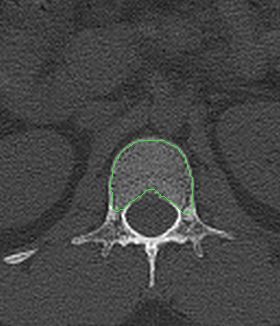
Lumbar CT, axial slice, with colored outlines.
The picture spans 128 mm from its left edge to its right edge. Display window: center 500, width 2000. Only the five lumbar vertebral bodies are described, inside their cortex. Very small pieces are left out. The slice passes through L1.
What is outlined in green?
The cancellous bone of the L1 body.